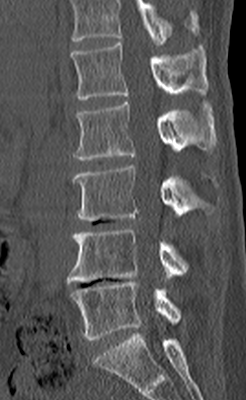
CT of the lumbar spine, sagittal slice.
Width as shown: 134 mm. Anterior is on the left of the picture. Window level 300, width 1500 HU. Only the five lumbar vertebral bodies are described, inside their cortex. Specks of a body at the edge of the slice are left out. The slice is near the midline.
Findings: The slice cuts through L1, L2, L3, L4 and L5.